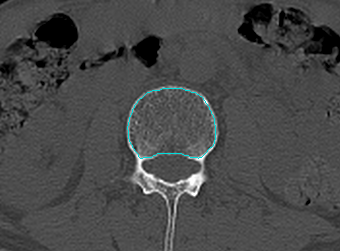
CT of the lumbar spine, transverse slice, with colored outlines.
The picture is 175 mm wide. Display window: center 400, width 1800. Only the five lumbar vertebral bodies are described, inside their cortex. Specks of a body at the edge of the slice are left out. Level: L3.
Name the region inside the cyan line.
The body of L3.